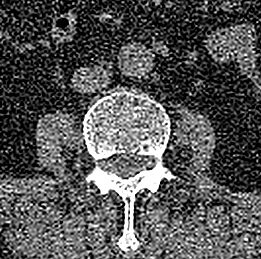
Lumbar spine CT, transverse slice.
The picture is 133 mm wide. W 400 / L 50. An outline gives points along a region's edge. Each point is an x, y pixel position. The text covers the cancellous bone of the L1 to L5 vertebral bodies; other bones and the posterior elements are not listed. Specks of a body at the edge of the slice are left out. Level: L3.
The L3 vertebral body is shown. The cancellous bone of L3 covers about 10.6 cm² here.
The L3 vertebral body is at outline (117, 93) (137, 94) (163, 109) (169, 133) (161, 152) (92, 153) (85, 133) (87, 113).